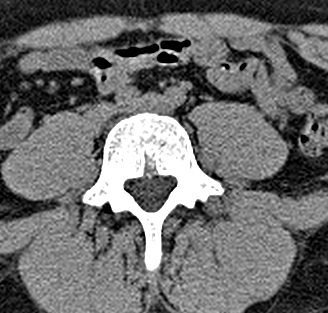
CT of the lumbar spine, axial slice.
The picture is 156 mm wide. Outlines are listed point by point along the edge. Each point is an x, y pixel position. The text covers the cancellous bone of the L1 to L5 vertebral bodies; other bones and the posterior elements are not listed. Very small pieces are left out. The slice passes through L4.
The L4 vertebral body is shown. The cancellous bone of L4 covers about 8.7 cm² here.
L4 vertebral body: outline (142, 117) (171, 121) (182, 130) (195, 166) (191, 174) (159, 169) (159, 157) (143, 147) (140, 173) (118, 182) (104, 179) (108, 143) (115, 130).